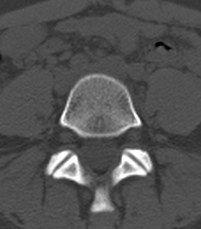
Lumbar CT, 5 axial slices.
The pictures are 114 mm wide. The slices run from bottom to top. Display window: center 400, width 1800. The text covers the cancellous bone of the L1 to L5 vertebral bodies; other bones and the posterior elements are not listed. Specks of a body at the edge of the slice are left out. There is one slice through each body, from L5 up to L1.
Image 1, axial: L5, about 280 HU.
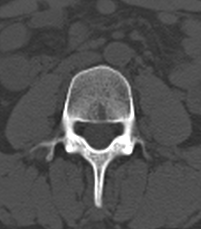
Image 2, axial: L4, about 280 HU.
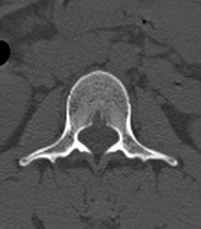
Image 3, axial: L3, about 260 HU.
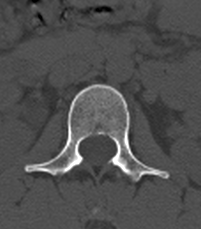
Image 4, axial: L2, about 250 HU.
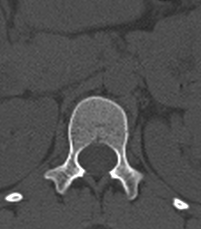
Image 5, axial: L1, about 270 HU.
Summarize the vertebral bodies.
Trabecular attenuation: 250 HU at L1, 260 HU at L2, 270 HU at L3, 270 HU at L4 and 270 HU at L5.